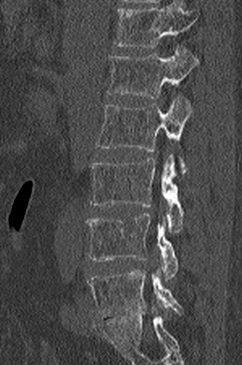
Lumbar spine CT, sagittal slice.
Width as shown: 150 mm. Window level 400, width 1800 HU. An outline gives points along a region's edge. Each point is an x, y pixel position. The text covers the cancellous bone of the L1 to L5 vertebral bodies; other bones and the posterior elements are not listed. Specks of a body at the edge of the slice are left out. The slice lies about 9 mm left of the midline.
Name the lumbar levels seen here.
L1, L2, L3, L4 and L5.
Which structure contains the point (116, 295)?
The body of L5.
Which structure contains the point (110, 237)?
The body of L4.
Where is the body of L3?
Outline 151,160 153,167 148,205 134,202 114,202 111,205 92,203 97,192 94,165 134,165.
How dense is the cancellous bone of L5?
Mean attenuation inside L5: about 100 HU.